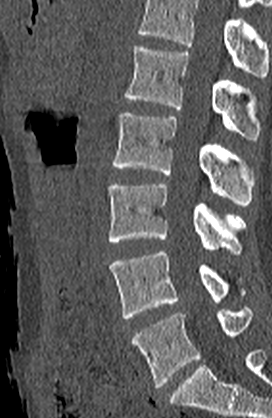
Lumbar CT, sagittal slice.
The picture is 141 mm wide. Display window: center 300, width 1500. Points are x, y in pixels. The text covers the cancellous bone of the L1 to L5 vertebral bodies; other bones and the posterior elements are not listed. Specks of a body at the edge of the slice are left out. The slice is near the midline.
Position of the L1 vertebral body: (157, 72).
Position of the L2 vertebral body: (141, 136).
The L3 vertebral body is at (132, 206).
L4 vertebral body: (140, 283).
L5 vertebral body: (167, 346).
The slice shows the L1, L2, L3, L4 and L5 vertebral bodies. Heights of L4 within the cortex: about 29 mm anterior, 24 mm central, 26 mm posterior.